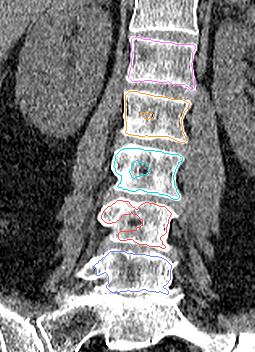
Lumbar spine CT, coronal slice, with outlines drawn in.
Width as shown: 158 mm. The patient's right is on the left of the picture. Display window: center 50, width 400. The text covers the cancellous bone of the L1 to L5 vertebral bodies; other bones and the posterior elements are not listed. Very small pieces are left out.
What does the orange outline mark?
The body of L2.
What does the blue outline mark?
The body of L5.
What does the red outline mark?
The body of L4.
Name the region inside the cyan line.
The body of L3.
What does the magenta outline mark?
The cancellous bone of the body of L1.